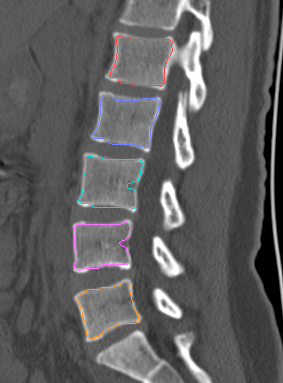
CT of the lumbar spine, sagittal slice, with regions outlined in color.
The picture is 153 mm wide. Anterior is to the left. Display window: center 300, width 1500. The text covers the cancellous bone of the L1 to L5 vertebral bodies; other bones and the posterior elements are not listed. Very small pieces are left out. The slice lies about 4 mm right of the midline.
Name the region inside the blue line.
The L2 vertebral body.
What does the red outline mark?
The cancellous bone of the L1 vertebral body. Mean attenuation inside L1: about 230 HU.
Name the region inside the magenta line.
The L4 vertebral body. Mean attenuation inside L4: about 230 HU.
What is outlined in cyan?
The L3 vertebral body.
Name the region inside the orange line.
The L5 vertebral body.